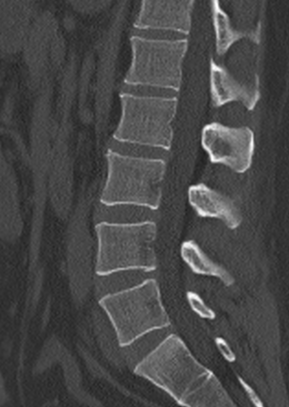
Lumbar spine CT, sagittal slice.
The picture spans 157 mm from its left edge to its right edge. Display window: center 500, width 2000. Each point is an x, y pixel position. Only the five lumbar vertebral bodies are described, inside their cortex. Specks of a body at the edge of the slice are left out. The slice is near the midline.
Position of the L1 body: (155, 62).
The L2 body is at (145, 120).
Position of the L3 body: (131, 180).
L4 body: (120, 246).
The L5 body is at (135, 311).
Findings: The slice cuts through L1, L2, L3, L4 and L5. Trabecular attenuation: 180 HU at L1, 190 HU at L2, 180 HU at L3, 170 HU at L4 and 180 HU at L5. Inside its endplates, L4 is about 26 mm high at the front, 21 mm centrally and 24 mm at the back.